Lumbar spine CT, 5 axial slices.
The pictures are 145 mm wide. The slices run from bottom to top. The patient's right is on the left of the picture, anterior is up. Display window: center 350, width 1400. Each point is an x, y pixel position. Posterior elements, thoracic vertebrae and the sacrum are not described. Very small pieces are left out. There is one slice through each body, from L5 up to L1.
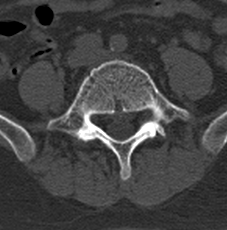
Image 1, axial: L5 vertebral body at (117, 83).
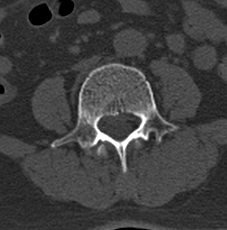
Image 2, axial: L4 vertebral body at (112, 88).
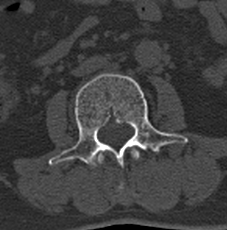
Image 3, axial: L3 vertebral body at (109, 95).
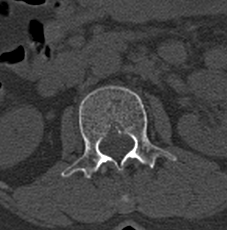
Image 4, axial: L2 vertebral body at (108, 107).
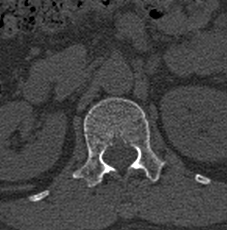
Image 5, axial: L1 vertebral body at (120, 118).
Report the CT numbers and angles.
- The cancellous bone measures about 150 HU at L1, 130 HU at L2, 130 HU at L3, 140 HU at L4 and 150 HU at L5.